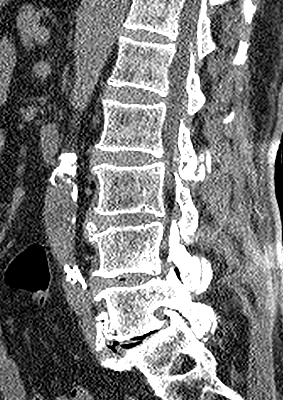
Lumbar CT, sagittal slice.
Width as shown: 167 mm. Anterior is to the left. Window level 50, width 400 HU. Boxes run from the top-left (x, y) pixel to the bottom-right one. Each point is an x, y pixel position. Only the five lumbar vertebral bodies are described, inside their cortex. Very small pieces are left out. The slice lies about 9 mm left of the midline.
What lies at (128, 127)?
The body of L2.
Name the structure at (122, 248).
The body of L4.
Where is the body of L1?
Box (111, 38) to (172, 93).
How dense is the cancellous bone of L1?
Trabecular attenuation at L1 is about 100 HU.